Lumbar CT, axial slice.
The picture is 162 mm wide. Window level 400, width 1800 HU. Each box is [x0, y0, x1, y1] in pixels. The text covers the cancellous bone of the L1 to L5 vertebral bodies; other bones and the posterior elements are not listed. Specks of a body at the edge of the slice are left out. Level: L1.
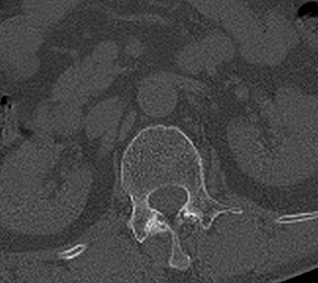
The body of L1 is at box [123, 127, 203, 202].
- The slice cuts through the L1 vertebral body.
- Cross-sectional area of the cancellous bone of L1: about 10.7 cm².
- The cancellous bone of L1 measures about 50 HU.